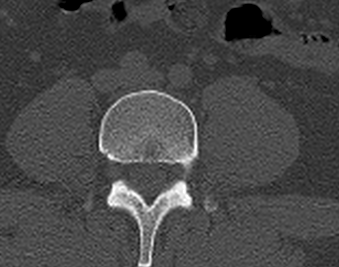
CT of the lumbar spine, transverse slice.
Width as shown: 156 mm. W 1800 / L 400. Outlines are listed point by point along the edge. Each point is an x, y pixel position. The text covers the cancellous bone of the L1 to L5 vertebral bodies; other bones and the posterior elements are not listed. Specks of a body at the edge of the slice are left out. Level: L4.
{"L4 vertebral body": "outline (145, 92) (170, 96) (190, 112) (196, 123) (192, 158) (124, 162) (100, 146) (109, 110) (126, 96)"}
The slice cuts through the L4 vertebral body. Here it is about 43 mm across and 31 mm from front to back. Trabecular attenuation at L4 is about 250 HU.